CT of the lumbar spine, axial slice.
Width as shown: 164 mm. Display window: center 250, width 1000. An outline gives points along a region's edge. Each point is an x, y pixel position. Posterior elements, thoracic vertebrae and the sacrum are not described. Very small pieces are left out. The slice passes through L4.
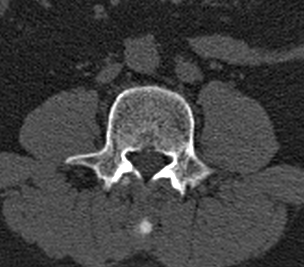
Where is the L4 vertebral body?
Outline 146,89 174,94 187,105 192,124 187,153 168,153 152,143 121,153 109,149 112,112 119,99 131,90.
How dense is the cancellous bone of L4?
Mean attenuation inside L4: about 140 HU.